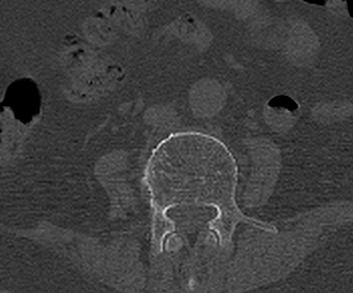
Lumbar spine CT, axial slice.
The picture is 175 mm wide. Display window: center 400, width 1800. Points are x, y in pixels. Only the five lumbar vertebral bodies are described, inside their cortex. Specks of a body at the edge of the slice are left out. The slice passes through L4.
- The L4 vertebral body is shown.
- Here it is about 45 mm across and 37 mm from front to back.
- Trabecular attenuation at L4 is about 40 HU.
The L4 body is at (190, 168).